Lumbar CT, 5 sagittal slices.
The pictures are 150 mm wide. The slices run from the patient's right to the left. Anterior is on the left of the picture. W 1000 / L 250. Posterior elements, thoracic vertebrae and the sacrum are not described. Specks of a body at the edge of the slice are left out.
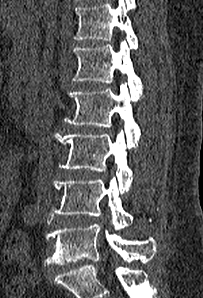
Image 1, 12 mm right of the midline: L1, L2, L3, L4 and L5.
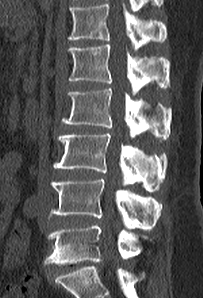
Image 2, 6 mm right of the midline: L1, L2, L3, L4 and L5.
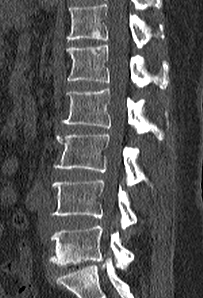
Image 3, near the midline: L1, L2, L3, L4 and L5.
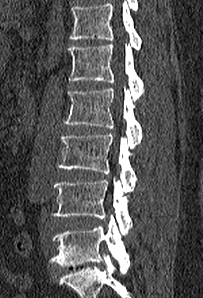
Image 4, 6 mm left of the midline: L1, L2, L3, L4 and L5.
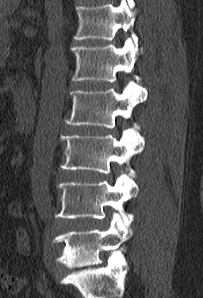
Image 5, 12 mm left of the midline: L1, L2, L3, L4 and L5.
Trabecular attenuation: 170 HU at L1, 160 HU at L2, 150 HU at L3, 150 HU at L4 and 220 HU at L5. The angle from the top of L1 to the bottom of L5 measures less than 10°. Inside its endplates, L1 is about 23 mm high at the front, 23 mm centrally and 27 mm at the back. Heights of L3 within the cortex: about 23 mm anterior, 22 mm central, 26 mm posterior.